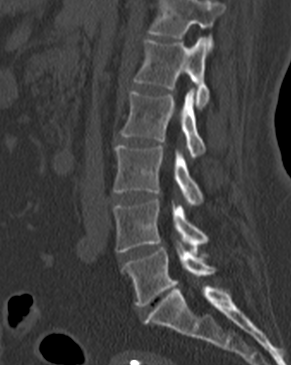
CT of the lumbar spine, sagittal slice.
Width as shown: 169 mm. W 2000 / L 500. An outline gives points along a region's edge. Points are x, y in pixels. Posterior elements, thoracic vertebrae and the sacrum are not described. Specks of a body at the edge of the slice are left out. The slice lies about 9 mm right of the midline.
Findings: The slice shows the L1, L2, L3, L4 and L5 vertebral bodies.
The L1 vertebral body is at outline 149,42 182,46 184,54 172,87 137,81 148,61.
L2 vertebral body: outline 133,94 148,97 171,97 172,105 165,123 162,139 147,136 127,136 123,133 133,113.
L3 vertebral body: outline 119,147 139,150 159,147 160,160 156,169 155,191 115,189 121,164.
The L4 vertebral body is at outline 148,202 156,203 154,228 158,241 133,245 119,251 120,231 116,208 141,206.
L5 vertebral body: outline 161,250 165,253 166,287 157,292 145,304 139,304 140,295 137,282 126,266 131,262 150,257.